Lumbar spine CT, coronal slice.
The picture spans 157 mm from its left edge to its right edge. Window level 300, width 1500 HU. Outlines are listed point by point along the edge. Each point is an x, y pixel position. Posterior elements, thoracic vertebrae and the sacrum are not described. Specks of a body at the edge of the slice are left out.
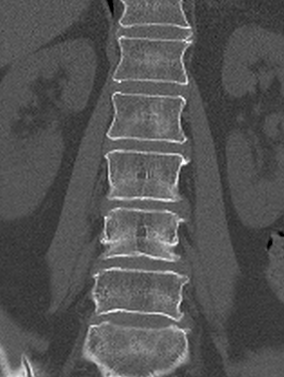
Findings: The slice cuts through L1, L2, L3, L4 and L5.
Position of the L1 body: outline 124,37 187,41 181,55 186,82 115,79 122,62.
Position of the L2 body: outline 117,93 180,97 179,128 184,140 110,137 117,116, leaving out outline 145,114 149,114 151,120 142,119.
The L3 body is at outline 116,152 181,157 172,190 175,200 112,197 108,155, leaving out outline 137,171 144,171 148,173 148,180 136,182 134,180 134,175.
Position of the L4 body: outline 117,210 171,213 177,219 175,241 166,247 172,257 107,256 115,245 107,241 106,222, leaving out outline 145,228 151,233 149,240 134,240 132,238 134,229.
The L5 body is at outline 112,270 186,277 176,308 179,318 125,309 98,313 97,276.